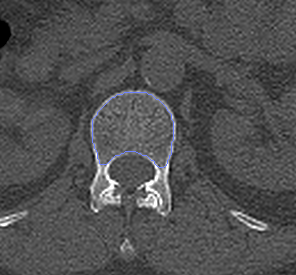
CT of the lumbar spine, axial slice, with colored outlines.
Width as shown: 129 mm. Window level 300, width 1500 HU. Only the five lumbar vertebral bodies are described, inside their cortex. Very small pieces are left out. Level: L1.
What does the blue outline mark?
The L1 body.